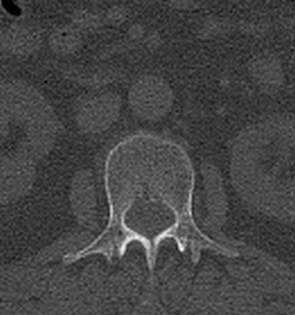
CT of the lumbar spine, transverse slice.
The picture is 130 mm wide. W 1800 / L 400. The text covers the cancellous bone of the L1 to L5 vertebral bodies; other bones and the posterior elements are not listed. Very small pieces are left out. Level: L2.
The slice cuts through the L2 vertebral body. It measures about 38 mm across and 34 mm from front to back on this slice. The cancellous bone of L2 measures about 100 HU.